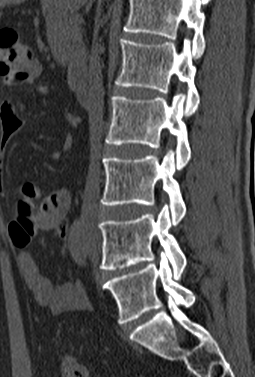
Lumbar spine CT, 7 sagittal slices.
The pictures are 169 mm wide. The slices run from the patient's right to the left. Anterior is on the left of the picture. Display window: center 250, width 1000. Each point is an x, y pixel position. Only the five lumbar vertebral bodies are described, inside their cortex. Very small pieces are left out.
Image 1, 12 mm right of the midline: L1 vertebral body at (150, 66); L2 vertebral body at (133, 121); L3 vertebral body at (128, 181); L4 vertebral body at (129, 240); L5 vertebral body at (135, 292).
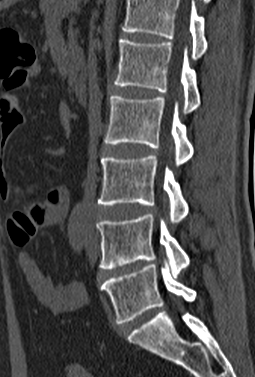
Image 2, 8 mm right of the midline: L1 vertebral body at (142, 64); L2 vertebral body at (131, 121); L3 vertebral body at (125, 181); L4 vertebral body at (126, 241); L5 vertebral body at (132, 293).
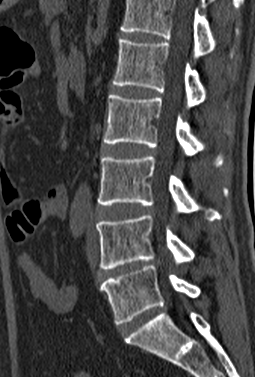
Image 3, 4 mm right of the midline: L1 vertebral body at (139, 63); L2 vertebral body at (130, 120); L3 vertebral body at (122, 180); L4 vertebral body at (122, 241); L5 vertebral body at (131, 293).
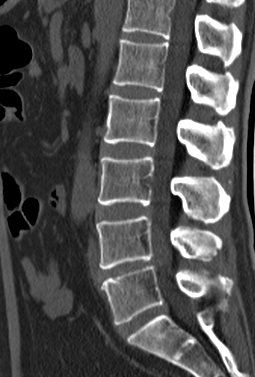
Image 4, near the midline: L1 vertebral body at (139, 63); L2 vertebral body at (129, 120); L3 vertebral body at (120, 182); L4 vertebral body at (120, 241); L5 vertebral body at (133, 292).
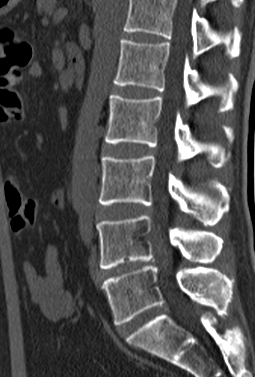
Image 5, 4 mm left of the midline: L1 vertebral body at (142, 64); L2 vertebral body at (132, 120); L3 vertebral body at (123, 180); L4 vertebral body at (120, 239); L5 vertebral body at (130, 293).
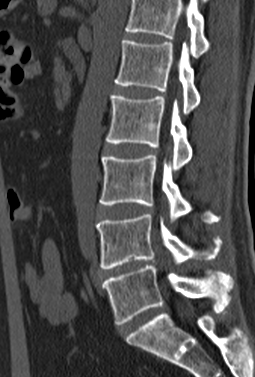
Image 6, 8 mm left of the midline: L1 vertebral body at (145, 64); L2 vertebral body at (134, 120); L3 vertebral body at (125, 181); L4 vertebral body at (121, 240); L5 vertebral body at (130, 293).
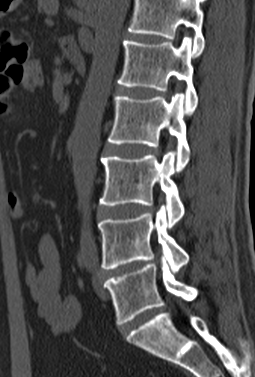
Image 7, 12 mm left of the midline: L1 vertebral body at (146, 65); L2 vertebral body at (137, 120); L3 vertebral body at (128, 181); L4 vertebral body at (123, 240); L5 vertebral body at (133, 292).
Summary: The cancellous bone measures about 140 HU at L1, 160 HU at L2, 130 HU at L3, 130 HU at L4 and 150 HU at L5. Lordosis from the top of L1 to the bottom of L5 measures about 30°. Inside its endplates, L1 is about 28 mm high at the front, 26 mm centrally and 29 mm at the back. Inside its endplates, L4 is about 29 mm high at the front, 24 mm centrally and 26 mm at the back.